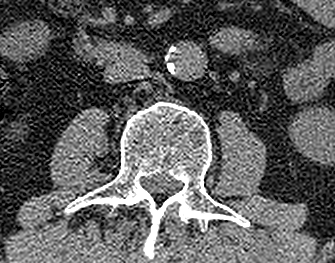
Lumbar spine CT, transverse slice.
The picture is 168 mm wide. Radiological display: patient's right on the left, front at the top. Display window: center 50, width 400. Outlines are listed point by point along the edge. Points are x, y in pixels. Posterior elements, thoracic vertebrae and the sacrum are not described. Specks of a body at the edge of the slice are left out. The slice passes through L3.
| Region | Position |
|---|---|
| body of L3 | outline 160,103 186,110 206,128 211,159 197,186 165,167 132,179 122,170 122,139 132,119 |
The L3 vertebral body is shown. Here it is about 44 mm across and 40 mm from front to back. Trabecular attenuation at L3 is about 80 HU.